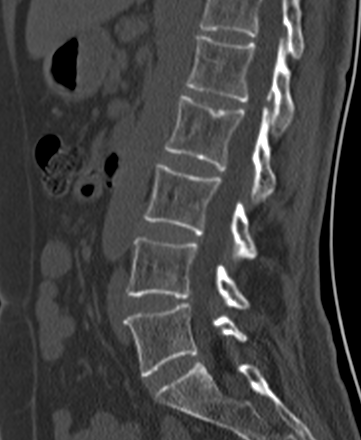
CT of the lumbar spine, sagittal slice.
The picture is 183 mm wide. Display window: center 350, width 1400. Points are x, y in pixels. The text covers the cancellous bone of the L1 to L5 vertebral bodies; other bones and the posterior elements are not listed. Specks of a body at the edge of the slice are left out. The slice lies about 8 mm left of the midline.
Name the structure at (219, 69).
The body of L1.
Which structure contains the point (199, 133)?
The body of L2.
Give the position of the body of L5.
(159, 336).
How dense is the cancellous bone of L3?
Mean attenuation inside L3: about 60 HU.